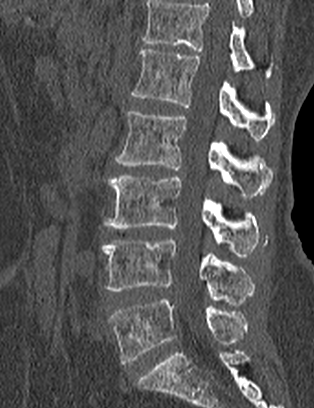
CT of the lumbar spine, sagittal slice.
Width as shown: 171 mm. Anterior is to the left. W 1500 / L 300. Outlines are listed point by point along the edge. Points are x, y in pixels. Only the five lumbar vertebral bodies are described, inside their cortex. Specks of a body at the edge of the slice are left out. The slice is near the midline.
Position of the L1 body: outline (147, 51) (168, 54) (181, 60) (195, 58) (198, 61) (189, 81) (188, 104) (167, 97) (136, 97) (133, 94) (143, 76) (144, 54).
The L2 body is at outline (131, 113) (152, 119) (183, 119) (183, 132) (173, 143) (180, 157) (176, 168) (163, 163) (119, 161) (128, 145).
Position of the L3 body: outline (124, 177) (146, 179) (152, 183) (176, 178) (176, 195) (164, 198) (159, 203) (165, 209) (174, 211) (174, 227) (158, 224) (132, 227) (117, 225) (119, 187) (115, 182).
L4 body: outline (121, 240) (143, 243) (148, 247) (172, 242) (172, 256) (154, 263) (157, 271) (168, 273) (168, 286) (144, 282) (137, 286) (111, 289) (111, 256) (115, 251) (115, 244).
L5 body: outline (156, 302) (168, 304) (174, 337) (146, 348) (134, 359) (125, 361) (122, 358) (119, 333) (111, 318) (122, 310) (150, 306).
The slice shows the L1, L2, L3, L4 and L5 vertebral bodies. Trabecular attenuation: 180 HU at L1, 170 HU at L2, 160 HU at L3, 140 HU at L4 and 200 HU at L5. Lordosis from the top of L1 to the bottom of L5 measures about 40°.